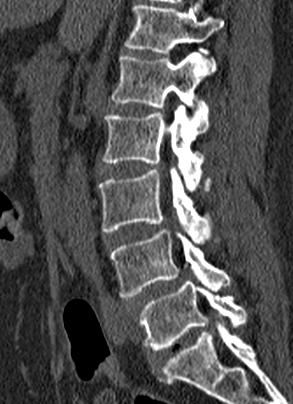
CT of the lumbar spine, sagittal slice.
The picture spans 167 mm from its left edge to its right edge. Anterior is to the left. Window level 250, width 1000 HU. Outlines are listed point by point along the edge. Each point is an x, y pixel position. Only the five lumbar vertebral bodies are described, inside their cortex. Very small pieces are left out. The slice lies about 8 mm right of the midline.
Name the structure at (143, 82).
The body of L1.
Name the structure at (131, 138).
The body of L2.
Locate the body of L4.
Outline 163,233 168,235 170,261 175,268 175,275 145,282 133,294 124,296 122,278 114,254 134,243 150,242.
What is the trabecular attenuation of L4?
Trabecular attenuation at L4 is about 160 HU.